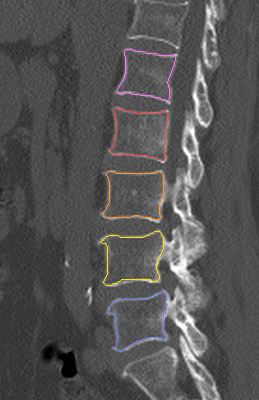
CT of the lumbar spine, sagittal slice, with colored outlines.
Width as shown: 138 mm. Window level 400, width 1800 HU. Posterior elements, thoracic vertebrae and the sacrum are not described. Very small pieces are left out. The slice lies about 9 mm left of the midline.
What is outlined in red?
The cancellous bone of the L2 body.
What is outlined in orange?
The cancellous bone of the L3 body. The cancellous bone of L3 measures about 110 HU.
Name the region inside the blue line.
The L5 body. Mean attenuation inside L5: about 100 HU.
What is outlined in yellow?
The cancellous bone of the L4 body.
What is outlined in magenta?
The cancellous bone of the L1 body. Mean attenuation inside L1: about 120 HU.